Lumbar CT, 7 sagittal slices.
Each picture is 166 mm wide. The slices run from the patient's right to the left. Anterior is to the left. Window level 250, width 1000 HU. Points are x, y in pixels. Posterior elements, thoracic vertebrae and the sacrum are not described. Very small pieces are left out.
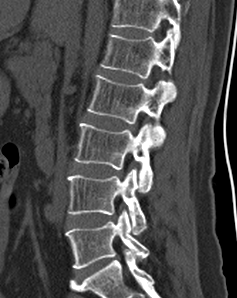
Image 1, 12 mm right of the midline: body of L1 at (130, 55); body of L2 at (122, 101); body of L3 at (97, 146); body of L4 at (88, 194); body of L5 at (90, 244).
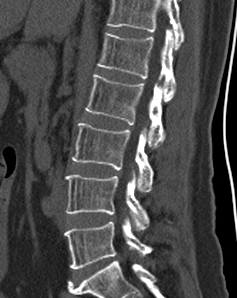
Image 2, 8 mm right of the midline: body of L1 at (126, 55); body of L2 at (112, 99); body of L3 at (100, 146); body of L4 at (85, 194); body of L5 at (88, 245).
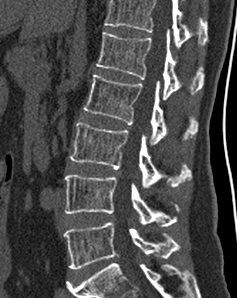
Image 3, 4 mm right of the midline: body of L1 at (124, 55); body of L2 at (112, 99); body of L3 at (94, 145); body of L4 at (83, 193); body of L5 at (87, 245).
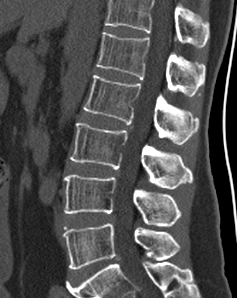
Image 4, near the midline: body of L1 at (120, 54); body of L2 at (110, 99); body of L3 at (92, 145); body of L4 at (82, 193); body of L5 at (87, 245).
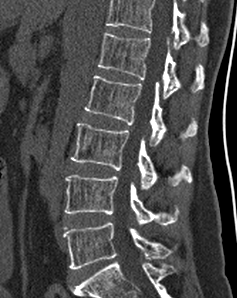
Image 5, 4 mm left of the midline: body of L1 at (124, 55); body of L2 at (112, 99); body of L3 at (99, 146); body of L4 at (86, 194); body of L5 at (87, 245).
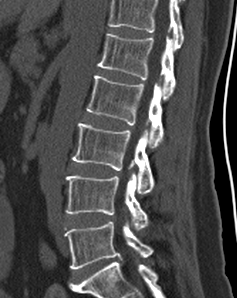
Image 6, 8 mm left of the midline: body of L1 at (122, 55); body of L2 at (119, 101); body of L3 at (97, 146); body of L4 at (86, 194); body of L5 at (88, 245).
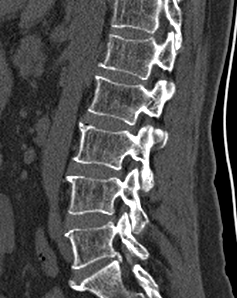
Image 7, 12 mm left of the midline: body of L1 at (124, 55); body of L2 at (119, 101); body of L3 at (105, 147); body of L4 at (89, 194); body of L5 at (90, 244).
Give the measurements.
Trabecular attenuation: 90 HU at L1, 90 HU at L2, 90 HU at L3, 100 HU at L4 and 120 HU at L5. Lordosis from the top of L1 to the bottom of L5 measures about 20°. Heights of L4 within the cortex: about 25 mm anterior, 20 mm central, 22 mm posterior. Heights of L1 within the cortex: about 23 mm anterior, 22 mm central, 26 mm posterior.